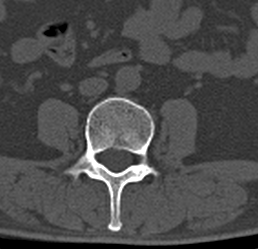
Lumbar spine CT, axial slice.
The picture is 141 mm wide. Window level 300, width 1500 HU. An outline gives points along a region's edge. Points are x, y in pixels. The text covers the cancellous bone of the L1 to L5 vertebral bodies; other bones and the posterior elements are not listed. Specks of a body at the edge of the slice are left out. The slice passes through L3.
The slice cuts through the L3 vertebral body. Here it is about 35 mm across and 28 mm from front to back. Mean attenuation inside L3: about 210 HU.
{"L3 body": "outline (109, 99) (129, 101) (150, 116) (153, 131) (141, 152) (115, 144) (100, 150) (90, 147) (88, 119)"}